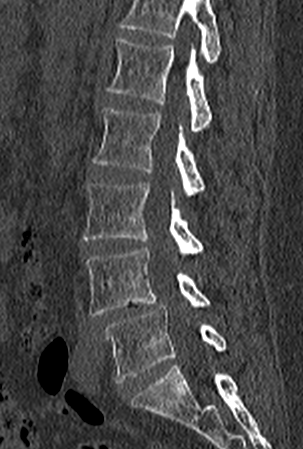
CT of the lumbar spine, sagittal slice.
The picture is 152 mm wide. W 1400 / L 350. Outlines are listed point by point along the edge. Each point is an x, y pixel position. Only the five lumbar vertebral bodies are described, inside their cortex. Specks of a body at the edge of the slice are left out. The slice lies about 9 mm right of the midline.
The slice cuts through L1, L2, L3, L4 and L5. Trabecular attenuation: 100 HU at L1, 110 HU at L2, 100 HU at L3, 130 HU at L4 and 130 HU at L5.
{"body of L1": "outline 119,41 143,47 172,49 162,75 164,88 160,102 110,89 121,64", "body of L2": "outline 107,109 115,113 158,115 158,126 148,145 148,170 96,161 105,144", "body of L3": "outline 90,184 147,187 141,209 142,241 130,237 84,238 92,206", "body of L4": "outline 144,249 148,255 144,272 152,300 148,302 138,298 129,298 108,310 93,314 91,312 93,275 89,266 90,259 93,257 124,257", "body of L5": "outline 162,307 166,313 166,334 172,356 157,360 146,369 125,376 119,382 115,345 107,334 108,329 123,319 142,317"}